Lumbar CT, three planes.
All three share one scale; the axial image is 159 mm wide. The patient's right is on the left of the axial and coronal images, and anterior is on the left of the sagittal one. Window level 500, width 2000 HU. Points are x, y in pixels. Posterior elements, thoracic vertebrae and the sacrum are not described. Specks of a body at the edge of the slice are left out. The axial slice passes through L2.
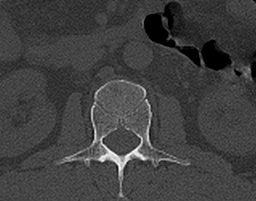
Image 1, axial: L2 body at (119, 103).
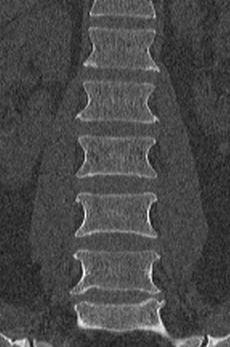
Image 2, coronal: L1 body at (115, 48); L2 body at (127, 101); L3 body at (105, 156); L4 body at (123, 212); L5 body at (123, 270).
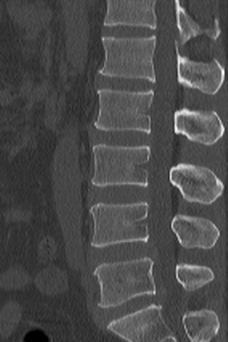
Image 3, sagittal: L1 body at (126, 57); L2 body at (118, 110); L3 body at (114, 165); L4 body at (113, 224); L5 body at (119, 281).
Trabecular attenuation: 190 HU at L1, 190 HU at L2, 180 HU at L3, 180 HU at L4 and 180 HU at L5. Lordosis from the top of L1 to the bottom of L5 measures about 20°. Heights of L3 within the cortex: about 25 mm anterior, 22 mm central, 23 mm posterior. Inside its endplates, L5 is about 26 mm high at the front, 21 mm centrally and 22 mm at the back.